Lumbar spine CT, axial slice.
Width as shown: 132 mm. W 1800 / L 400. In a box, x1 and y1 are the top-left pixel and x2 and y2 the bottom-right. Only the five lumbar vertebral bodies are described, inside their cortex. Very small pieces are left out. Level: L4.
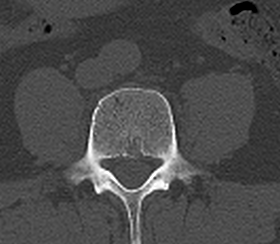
The slice cuts through the L4 vertebral body. Here it is about 38 mm across and 31 mm from front to back. The cancellous bone of L4 measures about 190 HU.
L4 body: box x1=92 y1=90 x2=173 y2=156.